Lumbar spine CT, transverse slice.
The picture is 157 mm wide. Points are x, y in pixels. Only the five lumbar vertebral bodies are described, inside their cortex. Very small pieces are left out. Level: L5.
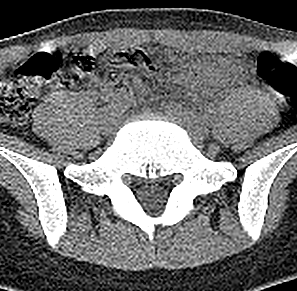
The slice cuts through the L5 vertebral body. It measures about 48 mm across and 27 mm from front to back on this slice.
Body of L5: (146, 149).